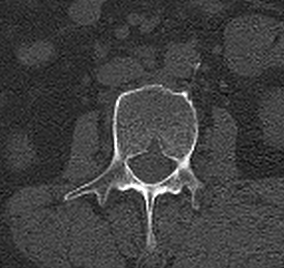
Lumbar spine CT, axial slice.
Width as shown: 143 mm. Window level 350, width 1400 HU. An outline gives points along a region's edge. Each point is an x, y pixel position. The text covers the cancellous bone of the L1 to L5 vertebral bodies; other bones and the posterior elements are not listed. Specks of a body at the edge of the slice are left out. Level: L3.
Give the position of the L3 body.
Outline 155,87 187,99 196,122 194,144 184,160 166,154 157,143 122,159 116,143 118,102 125,95.
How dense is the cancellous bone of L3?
Trabecular attenuation at L3 is about 100 HU.